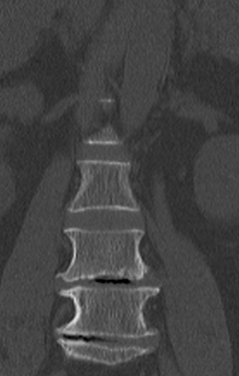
CT of the lumbar spine, coronal slice.
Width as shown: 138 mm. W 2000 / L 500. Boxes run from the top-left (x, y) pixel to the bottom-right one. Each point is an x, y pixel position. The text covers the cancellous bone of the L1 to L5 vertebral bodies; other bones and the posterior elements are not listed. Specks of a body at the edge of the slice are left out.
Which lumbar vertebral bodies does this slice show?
L2, L3, L4 and L5.
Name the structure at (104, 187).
The body of L3.
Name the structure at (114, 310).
The body of L5.
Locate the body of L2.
Box (91, 136) to (114, 143).